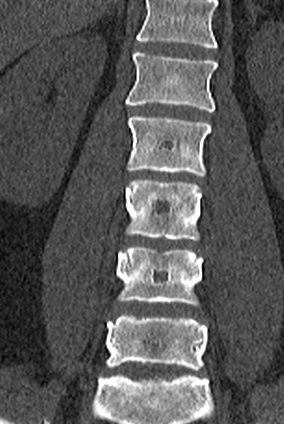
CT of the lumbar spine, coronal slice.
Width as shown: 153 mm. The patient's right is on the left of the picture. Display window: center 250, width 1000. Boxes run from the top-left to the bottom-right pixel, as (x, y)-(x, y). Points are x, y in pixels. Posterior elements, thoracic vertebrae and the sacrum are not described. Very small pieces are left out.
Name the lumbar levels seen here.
L1, L2, L3, L4 and L5.
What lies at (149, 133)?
The L2 vertebral body.
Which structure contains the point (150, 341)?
The L5 vertebral body.
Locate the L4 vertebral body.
Box (120, 250)-(200, 302).
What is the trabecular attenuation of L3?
The cancellous bone of L3 measures about 340 HU.